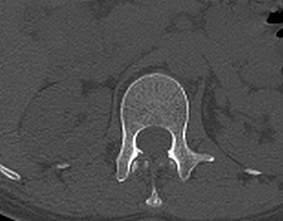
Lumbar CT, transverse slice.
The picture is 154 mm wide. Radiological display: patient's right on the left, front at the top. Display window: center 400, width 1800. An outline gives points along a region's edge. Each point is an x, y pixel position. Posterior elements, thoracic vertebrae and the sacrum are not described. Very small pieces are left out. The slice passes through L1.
The L1 vertebral body is at outline 147,77 170,78 183,91 187,120 182,137 159,123 145,125 129,140 126,136 124,99 138,80.
Findings: The slice cuts through the L1 vertebral body. The cancellous bone of L1 covers about 8.7 cm² here.